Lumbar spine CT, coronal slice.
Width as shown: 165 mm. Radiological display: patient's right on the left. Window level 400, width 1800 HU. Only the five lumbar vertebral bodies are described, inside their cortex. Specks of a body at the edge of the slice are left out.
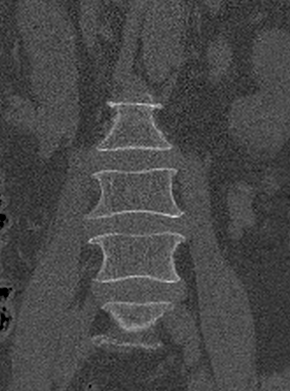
Lumbar vertebral bodies on this slice: L2, L3, L4 and L5. Trabecular attenuation: 100 HU at L2, 80 HU at L3, 90 HU at L4 and 120 HU at L5.